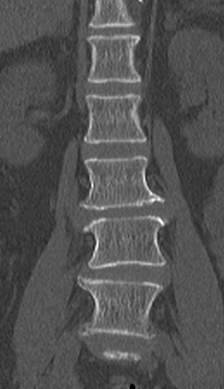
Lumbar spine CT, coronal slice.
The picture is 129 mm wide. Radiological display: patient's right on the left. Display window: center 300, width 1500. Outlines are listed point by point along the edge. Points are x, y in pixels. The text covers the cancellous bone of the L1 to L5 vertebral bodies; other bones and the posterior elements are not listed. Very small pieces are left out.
Lumbar vertebral bodies on this slice: L1, L2, L3, L4 and L5.
The body of L1 is at outline (129, 36) (136, 37) (129, 47) (129, 53) (132, 69) (138, 79) (91, 79) (96, 64) (96, 50) (91, 39) (120, 39).
Position of the body of L2: outline (133, 96) (139, 97) (134, 107) (134, 117) (144, 138) (142, 142) (86, 141) (92, 121) (92, 109) (88, 97).
The body of L3 is at outline (141, 157) (145, 159) (144, 184) (154, 196) (152, 201) (102, 208) (86, 206) (93, 188) (88, 161) (126, 161).
Position of the body of L4: outline (120, 218) (157, 218) (160, 221) (161, 226) (156, 231) (156, 246) (163, 260) (162, 265) (145, 261) (116, 261) (98, 268) (91, 267) (97, 251) (98, 239) (89, 228) (103, 220).
Position of the body of L5: outline (80, 279) (158, 287) (146, 311) (144, 337) (126, 331) (84, 330) (96, 320) (99, 305).